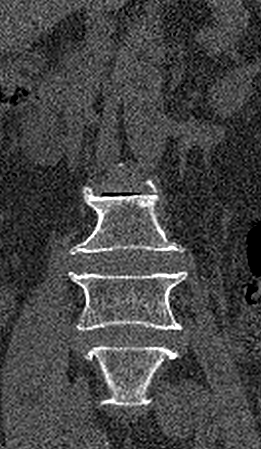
Lumbar spine CT, coronal slice.
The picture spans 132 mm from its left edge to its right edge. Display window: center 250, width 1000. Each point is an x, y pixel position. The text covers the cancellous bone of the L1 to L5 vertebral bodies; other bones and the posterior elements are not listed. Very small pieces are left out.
- Lumbar vertebral bodies on this slice: L3, L4 and L5.
- The cancellous bone measures about 100 HU at L3, 110 HU at L4 and 140 HU at L5.
Position of the L3 vertebral body: (125, 224).
The L4 vertebral body is at (109, 299).
L5 vertebral body: (128, 368).